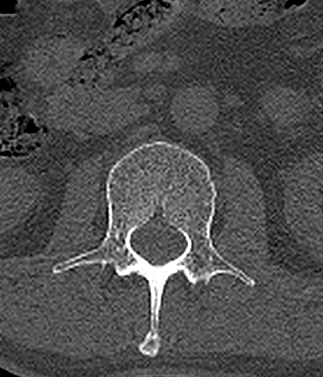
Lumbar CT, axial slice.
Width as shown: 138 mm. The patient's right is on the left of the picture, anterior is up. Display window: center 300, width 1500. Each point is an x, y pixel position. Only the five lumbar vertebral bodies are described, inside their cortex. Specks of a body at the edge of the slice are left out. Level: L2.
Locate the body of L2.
(160, 175).
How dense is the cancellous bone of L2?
The cancellous bone of L2 measures about 160 HU.